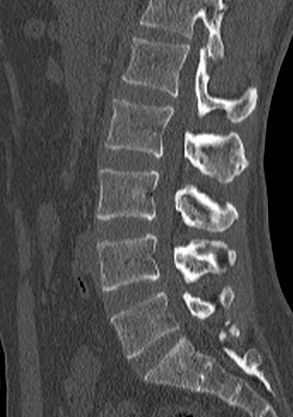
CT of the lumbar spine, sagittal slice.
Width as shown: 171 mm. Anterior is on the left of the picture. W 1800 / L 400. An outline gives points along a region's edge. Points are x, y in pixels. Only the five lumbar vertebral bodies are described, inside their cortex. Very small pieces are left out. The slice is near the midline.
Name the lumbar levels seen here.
L1, L2, L3, L4 and L5.
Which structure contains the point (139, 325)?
The L5 body.
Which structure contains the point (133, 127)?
The L2 body.
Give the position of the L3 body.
Outline 103,169 109,169 110,174 155,174 155,187 142,197 152,202 152,217 99,217.
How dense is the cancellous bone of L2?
Mean attenuation inside L2: about 160 HU.